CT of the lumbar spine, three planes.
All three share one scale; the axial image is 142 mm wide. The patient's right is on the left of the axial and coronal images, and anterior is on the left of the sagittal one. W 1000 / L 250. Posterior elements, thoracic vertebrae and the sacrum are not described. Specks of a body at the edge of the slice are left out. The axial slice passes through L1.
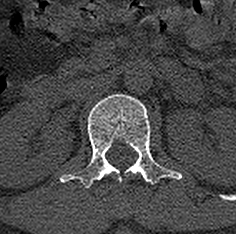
Image 1, axial: L1, about 240 HU.
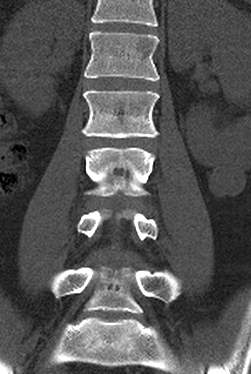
Image 2, coronal: L1, L2, L3 and L5.
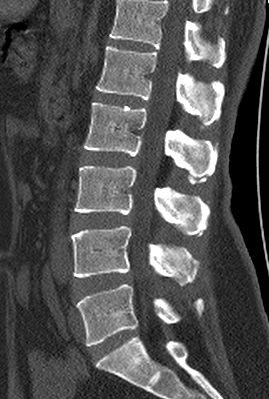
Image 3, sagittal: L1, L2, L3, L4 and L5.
- The cancellous bone measures about 230 HU at L1, 240 HU at L2, 240 HU at L3, 250 HU at L4 and 250 HU at L5.
- Lordosis from the top of L1 to the bottom of L5 measures about 30°.
- Inside its endplates, L1 is about 27 mm high at the front, 24 mm centrally and 26 mm at the back.
- Heights of L5 within the cortex: about 27 mm anterior, 23 mm central, 24 mm posterior.